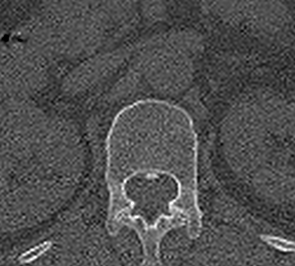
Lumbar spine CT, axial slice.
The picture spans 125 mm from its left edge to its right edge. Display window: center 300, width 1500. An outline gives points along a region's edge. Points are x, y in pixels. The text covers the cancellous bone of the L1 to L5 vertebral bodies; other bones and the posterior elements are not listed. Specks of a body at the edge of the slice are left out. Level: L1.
Findings: The L1 vertebral body is shown. The cancellous bone of L1 covers about 10.3 cm² here. Mean attenuation inside L1: about 90 HU.
The L1 vertebral body is at outline 138,103 164,103 190,120 197,141 192,185 160,169 138,171 121,185 107,179 107,140 117,117.